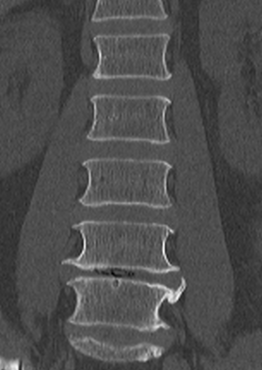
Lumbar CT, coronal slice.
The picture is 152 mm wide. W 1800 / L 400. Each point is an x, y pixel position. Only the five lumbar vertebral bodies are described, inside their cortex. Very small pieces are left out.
The slice cuts through L1, L2, L3, L4 and L5. The cancellous bone measures about 80 HU at L1, 100 HU at L2, 100 HU at L3, 110 HU at L4 and 100 HU at L5.
The L1 vertebral body is at (121, 56).
Position of the L2 vertebral body: (121, 117).
L3 vertebral body: (112, 180).
L4 vertebral body: (142, 245).
Position of the L5 vertebral body: (134, 304).